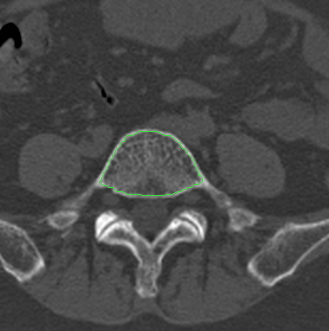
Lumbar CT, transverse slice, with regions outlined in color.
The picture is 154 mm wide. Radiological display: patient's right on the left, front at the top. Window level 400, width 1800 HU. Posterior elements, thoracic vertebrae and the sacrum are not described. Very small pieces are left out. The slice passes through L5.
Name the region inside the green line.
The L5 vertebral body. The cancellous bone of L5 measures about 140 HU.